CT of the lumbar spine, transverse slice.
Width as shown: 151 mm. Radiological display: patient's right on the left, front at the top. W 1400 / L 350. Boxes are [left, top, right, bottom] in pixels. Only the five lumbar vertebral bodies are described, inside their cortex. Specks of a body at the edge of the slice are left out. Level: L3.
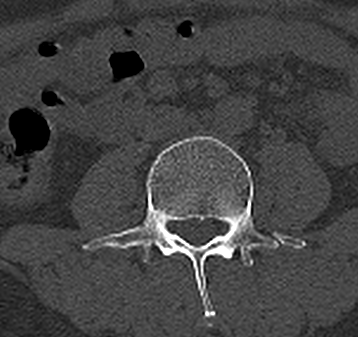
L3 body: box [150, 139, 251, 220].
The L3 vertebral body is shown. It measures about 43 mm across and 34 mm from front to back on this slice. Trabecular attenuation at L3 is about 160 HU.